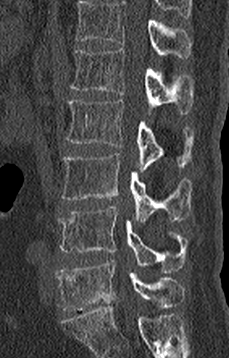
CT of the lumbar spine, sagittal slice.
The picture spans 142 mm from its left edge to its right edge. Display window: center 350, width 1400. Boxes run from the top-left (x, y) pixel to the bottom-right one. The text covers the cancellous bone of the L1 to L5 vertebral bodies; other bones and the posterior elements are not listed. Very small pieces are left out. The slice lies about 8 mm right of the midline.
Body of L1: box (74, 51) to (123, 94).
The body of L2 is at box (68, 102) to (121, 145).
Body of L3: box (66, 155) to (118, 199).
Position of the body of L4: box (61, 208) to (116, 251).
Position of the body of L5: box (58, 263) to (113, 310).
The slice shows the L1, L2, L3, L4 and L5 vertebral bodies. The cancellous bone measures about 80 HU at L1, 110 HU at L2, 70 HU at L3, 80 HU at L4 and 140 HU at L5.